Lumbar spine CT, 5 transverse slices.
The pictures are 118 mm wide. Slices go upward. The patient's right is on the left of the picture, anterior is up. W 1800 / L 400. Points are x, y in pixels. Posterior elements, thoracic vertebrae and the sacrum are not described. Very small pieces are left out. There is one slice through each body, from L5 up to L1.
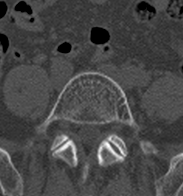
Image 1, axial: L5 body at (88, 98).
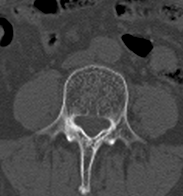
Image 2, axial: L4 body at (96, 90).
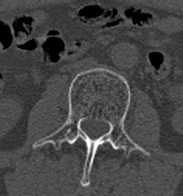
Image 3, axial: L3 body at (100, 90).
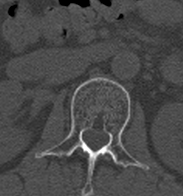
Image 4, axial: L2 body at (104, 98).
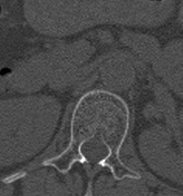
Image 5, axial: L1 body at (102, 113).
The cancellous bone measures about 80 HU at L1, 70 HU at L2, 50 HU at L3, 60 HU at L4 and 60 HU at L5.